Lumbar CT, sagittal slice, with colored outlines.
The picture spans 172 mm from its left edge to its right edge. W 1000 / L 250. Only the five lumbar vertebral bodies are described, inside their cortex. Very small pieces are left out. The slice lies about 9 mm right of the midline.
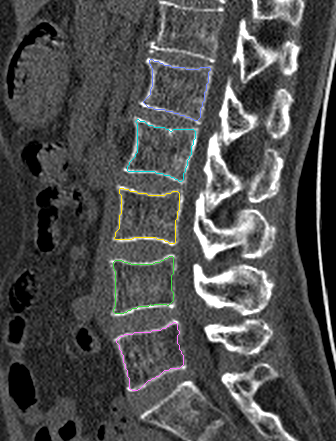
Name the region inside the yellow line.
The body of L3.
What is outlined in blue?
The cancellous bone of the body of L1. The cancellous bone of L1 measures about 70 HU.
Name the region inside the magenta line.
The cancellous bone of the body of L5. Trabecular attenuation at L5 is about 60 HU.
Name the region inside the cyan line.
The cancellous bone of the body of L2.
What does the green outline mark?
The cancellous bone of the body of L4. Trabecular attenuation at L4 is about 80 HU.